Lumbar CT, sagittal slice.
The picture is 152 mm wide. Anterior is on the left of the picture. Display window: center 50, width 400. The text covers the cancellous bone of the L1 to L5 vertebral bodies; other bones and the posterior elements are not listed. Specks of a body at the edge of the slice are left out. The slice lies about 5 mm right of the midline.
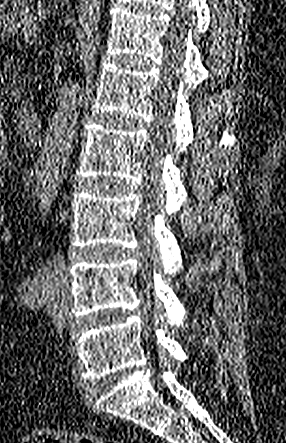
Findings: The slice cuts through L1, L2, L3, L4 and L5. Trabecular attenuation: 90 HU at L1, 100 HU at L2, 100 HU at L3, 100 HU at L4 and 80 HU at L5. The angle between the upper endplate of L1 and the lower endplate of L5 is about 20°.